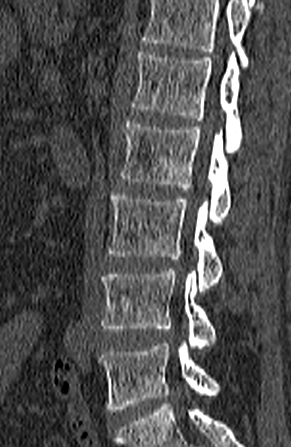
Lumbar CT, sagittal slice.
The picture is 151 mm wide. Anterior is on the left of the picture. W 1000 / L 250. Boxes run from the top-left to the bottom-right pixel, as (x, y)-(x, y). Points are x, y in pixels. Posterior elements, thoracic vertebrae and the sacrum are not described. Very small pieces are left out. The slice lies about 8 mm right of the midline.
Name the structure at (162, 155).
The body of L2.
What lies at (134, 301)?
The body of L4.
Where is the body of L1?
Box (134, 55)-(209, 119).
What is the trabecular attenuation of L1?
Mean attenuation inside L1: about 150 HU.